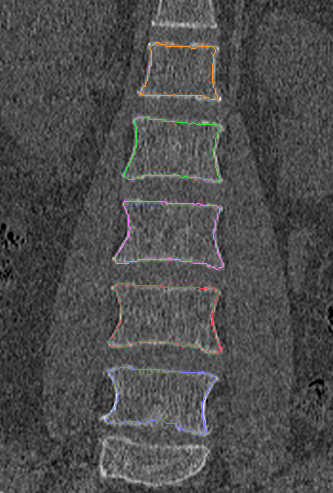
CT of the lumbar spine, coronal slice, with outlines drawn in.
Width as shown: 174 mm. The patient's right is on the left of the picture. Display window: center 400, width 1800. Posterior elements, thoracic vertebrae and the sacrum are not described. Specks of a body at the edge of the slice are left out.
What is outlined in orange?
The cancellous bone of the L1 body. Trabecular attenuation at L1 is about 120 HU.
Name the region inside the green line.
The L2 body. Mean attenuation inside L2: about 140 HU.
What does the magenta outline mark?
The cancellous bone of the L3 body.
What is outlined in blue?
The L5 body.
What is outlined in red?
The cancellous bone of the L4 body. Mean attenuation inside L4: about 120 HU.